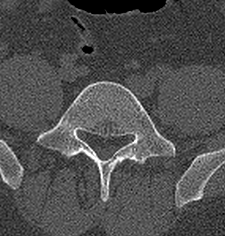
Lumbar CT, 5 axial slices.
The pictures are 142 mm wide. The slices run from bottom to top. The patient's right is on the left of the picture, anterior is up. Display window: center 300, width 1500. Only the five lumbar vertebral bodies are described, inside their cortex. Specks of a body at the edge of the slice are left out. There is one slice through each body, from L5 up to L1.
Image 1, axial: L5, about 190 HU.
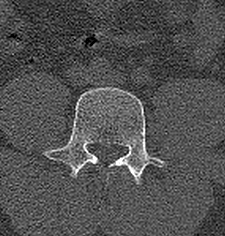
Image 2, axial: L4, about 160 HU.
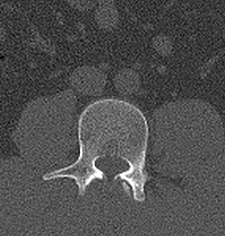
Image 3, axial: L3, about 160 HU.
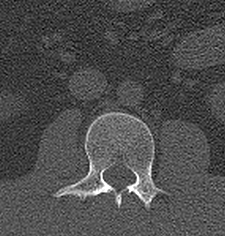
Image 4, axial: L2, about 160 HU.
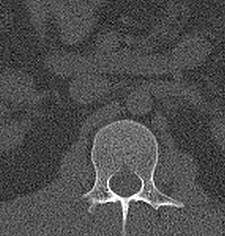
Image 5, axial: L1, about 170 HU.
Summary: Trabecular attenuation: 170 HU at L1, 170 HU at L2, 170 HU at L3, 180 HU at L4 and 190 HU at L5.